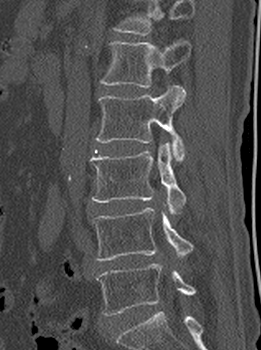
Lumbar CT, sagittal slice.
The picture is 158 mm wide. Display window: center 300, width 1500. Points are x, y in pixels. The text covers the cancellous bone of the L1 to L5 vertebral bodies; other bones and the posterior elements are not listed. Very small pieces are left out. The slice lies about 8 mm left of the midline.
The slice shows the L1, L2, L3, L4 and L5 vertebral bodies.
L1 body: (130, 67).
L2 body: (129, 119).
L3 body: (124, 177).
The L4 body is at (118, 235).
Position of the L5 body: (130, 287).